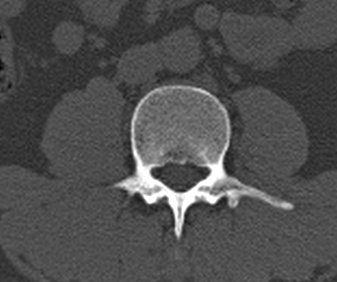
Lumbar CT, transverse slice.
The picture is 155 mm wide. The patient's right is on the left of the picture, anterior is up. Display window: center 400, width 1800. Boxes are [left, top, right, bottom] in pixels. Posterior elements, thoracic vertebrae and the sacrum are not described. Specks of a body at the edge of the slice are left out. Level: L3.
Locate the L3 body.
Box [134, 88, 227, 167].
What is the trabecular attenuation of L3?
Trabecular attenuation at L3 is about 280 HU.